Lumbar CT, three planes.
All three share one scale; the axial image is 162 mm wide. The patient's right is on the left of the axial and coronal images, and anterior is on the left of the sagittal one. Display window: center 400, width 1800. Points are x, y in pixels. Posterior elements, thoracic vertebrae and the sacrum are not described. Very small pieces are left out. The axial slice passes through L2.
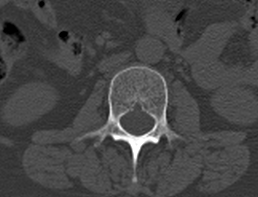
Image 1, axial: L2 vertebral body at (142, 85).
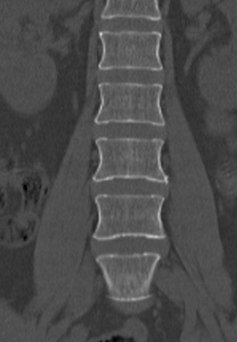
Image 2, coronal: L1 vertebral body at (125, 49); L2 vertebral body at (121, 102); L3 vertebral body at (135, 158); L4 vertebral body at (119, 214); L5 vertebral body at (128, 274).
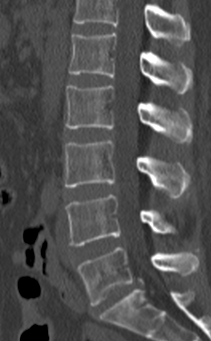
Image 3, sagittal: L1 vertebral body at (90, 53); L2 vertebral body at (86, 106); L3 vertebral body at (88, 163); L4 vertebral body at (88, 219); L5 vertebral body at (99, 274).
The cancellous bone measures about 150 HU at L1, 150 HU at L2, 150 HU at L3, 140 HU at L4 and 140 HU at L5. Lordosis from the top of L1 to the bottom of L5 measures about 30°. Heights of L4 within the cortex: about 26 mm anterior, 22 mm central, 23 mm posterior. Inside its endplates, L3 is about 26 mm high at the front, 23 mm centrally and 24 mm at the back.